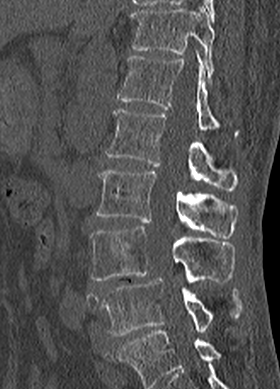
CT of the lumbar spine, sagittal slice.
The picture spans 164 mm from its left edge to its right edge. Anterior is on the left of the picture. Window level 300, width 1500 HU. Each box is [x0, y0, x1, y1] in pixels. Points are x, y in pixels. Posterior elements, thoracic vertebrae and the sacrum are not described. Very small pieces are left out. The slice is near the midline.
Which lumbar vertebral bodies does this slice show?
L1, L2, L3, L4 and L5.
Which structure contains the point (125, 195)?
The L3 vertebral body.
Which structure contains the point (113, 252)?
The L4 vertebral body.
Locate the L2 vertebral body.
Box [107, 110, 163, 163].
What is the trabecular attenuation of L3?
Mean attenuation inside L3: about 110 HU.
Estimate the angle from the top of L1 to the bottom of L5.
The angle between the upper endplate of L1 and the lower endplate of L5 is about 25°.